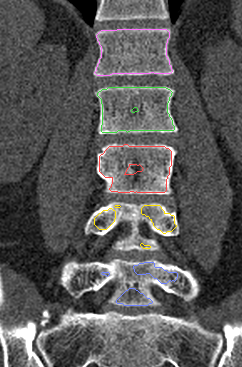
CT of the lumbar spine, coronal slice, with colored outlines.
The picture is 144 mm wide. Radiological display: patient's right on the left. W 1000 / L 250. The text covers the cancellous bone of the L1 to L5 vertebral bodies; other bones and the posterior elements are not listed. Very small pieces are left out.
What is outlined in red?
The cancellous bone of the body of L3. Trabecular attenuation at L3 is about 200 HU.
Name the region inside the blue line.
The body of L5.
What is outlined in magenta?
The cancellous bone of the body of L1.
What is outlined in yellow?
The body of L4.
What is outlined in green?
The body of L2.